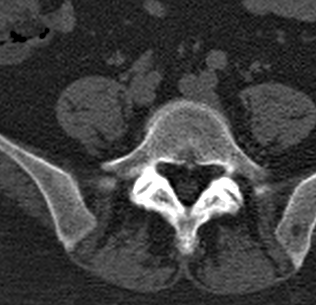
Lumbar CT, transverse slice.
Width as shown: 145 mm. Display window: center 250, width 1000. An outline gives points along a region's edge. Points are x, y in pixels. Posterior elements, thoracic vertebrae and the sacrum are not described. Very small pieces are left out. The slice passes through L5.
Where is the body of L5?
Outline (178, 103) (218, 115) (239, 156) (189, 164) (145, 154) (141, 148) (153, 121).
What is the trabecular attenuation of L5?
Trabecular attenuation at L5 is about 160 HU.